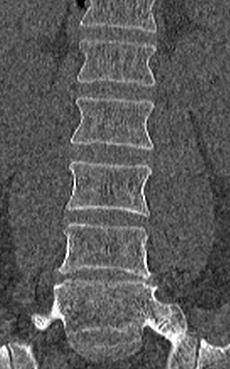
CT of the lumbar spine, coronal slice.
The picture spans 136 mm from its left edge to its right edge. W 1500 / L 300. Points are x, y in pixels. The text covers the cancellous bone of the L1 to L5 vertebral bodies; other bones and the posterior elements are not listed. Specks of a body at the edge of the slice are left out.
- The slice shows the L1, L2, L3, L4 and L5 vertebral bodies.
- The cancellous bone measures about 120 HU at L1, 120 HU at L2, 120 HU at L3, 130 HU at L4 and 140 HU at L5.
The body of L1 is at (118, 61).
The body of L2 is at (104, 121).
Body of L3: (96, 185).
Position of the body of L4: (97, 247).
Body of L5: (112, 305).